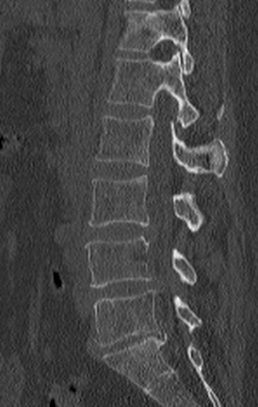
CT of the lumbar spine, sagittal slice.
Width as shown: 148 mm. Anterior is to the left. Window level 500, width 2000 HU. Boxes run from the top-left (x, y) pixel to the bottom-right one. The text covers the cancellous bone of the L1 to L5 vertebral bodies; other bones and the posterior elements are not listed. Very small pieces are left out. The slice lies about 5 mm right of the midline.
The slice shows the L1, L2, L3, L4 and L5 vertebral bodies. Lordosis from the top of L1 to the bottom of L5 measures about 20°.
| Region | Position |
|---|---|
| L1 body | box (110, 60) to (160, 107) |
| L2 body | box (98, 118) to (151, 165) |
| L3 body | box (92, 179) to (148, 228) |
| L4 body | box (88, 239) to (148, 287) |
| L5 body | box (97, 291) to (155, 346) |